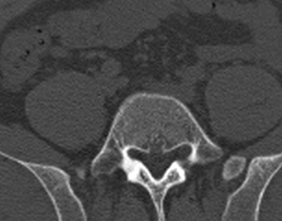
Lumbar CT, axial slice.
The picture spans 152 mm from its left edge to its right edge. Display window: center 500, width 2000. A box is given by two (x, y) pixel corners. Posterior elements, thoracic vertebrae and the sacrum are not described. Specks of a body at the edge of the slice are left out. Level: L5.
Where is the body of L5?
Box (114, 96)-(202, 152).
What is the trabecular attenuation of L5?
Trabecular attenuation at L5 is about 200 HU.